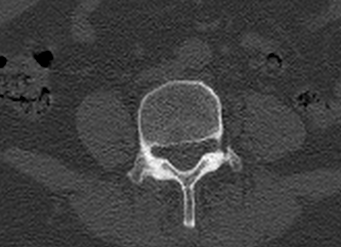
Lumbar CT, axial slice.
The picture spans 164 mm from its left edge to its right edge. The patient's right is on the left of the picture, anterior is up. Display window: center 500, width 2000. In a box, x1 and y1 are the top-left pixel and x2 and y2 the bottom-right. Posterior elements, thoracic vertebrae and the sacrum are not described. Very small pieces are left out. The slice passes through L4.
The slice cuts through the L4 vertebral body. It measures about 39 mm across and 29 mm from front to back on this slice. The cancellous bone of L4 measures about 140 HU.
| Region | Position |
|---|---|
| body of L4 | box x1=140 y1=84 x2=220 y2=144 |